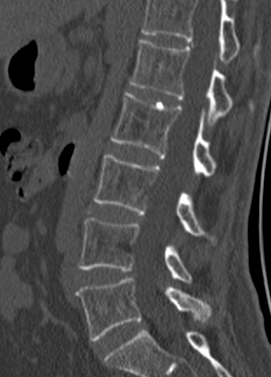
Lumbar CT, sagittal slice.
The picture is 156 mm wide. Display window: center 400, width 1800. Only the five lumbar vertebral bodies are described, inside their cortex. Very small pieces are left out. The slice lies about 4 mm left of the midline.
The slice shows the L1, L2, L3, L4 and L5 vertebral bodies. Trabecular attenuation: 90 HU at L1, 40 HU at L2, 60 HU at L3, 40 HU at L4 and 80 HU at L5. Lordosis from the top of L1 to the bottom of L5 measures about 30°. Heights of L2 within the cortex: about 26 mm anterior, 21 mm central, 26 mm posterior.